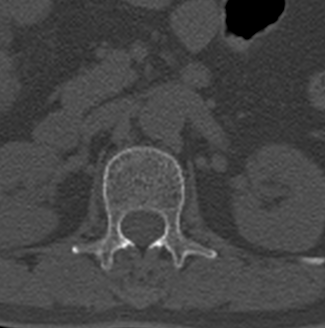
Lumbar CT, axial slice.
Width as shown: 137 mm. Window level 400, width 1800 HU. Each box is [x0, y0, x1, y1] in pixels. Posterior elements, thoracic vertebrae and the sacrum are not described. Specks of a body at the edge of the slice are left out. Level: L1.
- The slice cuts through the L1 vertebral body.
- Cross-sectional area of the cancellous bone of L1: about 7.6 cm².
- Trabecular attenuation at L1 is about 100 HU.
Position of the L1 body: box [106, 149, 182, 222].